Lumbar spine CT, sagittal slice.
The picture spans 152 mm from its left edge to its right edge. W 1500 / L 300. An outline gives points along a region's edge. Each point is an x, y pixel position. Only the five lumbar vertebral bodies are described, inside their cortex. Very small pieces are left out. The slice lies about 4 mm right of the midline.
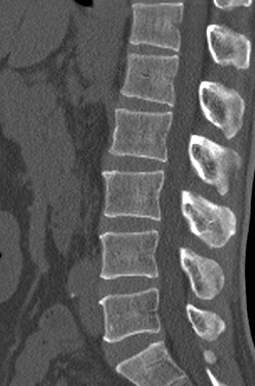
Findings: Lumbar vertebral bodies on this slice: L1, L2, L3, L4 and L5. The cancellous bone measures about 180 HU at L1, 170 HU at L2, 180 HU at L3, 180 HU at L4 and 160 HU at L5. The angle between the upper endplate of L1 and the lower endplate of L5 is about 15°. Heights of L1 within the cortex: about 24 mm anterior, 25 mm central, 28 mm posterior.
The L1 body is at outline (130, 54) (177, 56) (177, 71) (170, 78) (172, 104) (122, 92) (128, 78).
Position of the L2 body: outline (117, 110) (170, 115) (162, 139) (165, 159) (112, 152) (118, 128).
L3 body: outline (157, 172) (162, 174) (156, 195) (158, 219) (135, 214) (105, 214) (108, 201) (108, 183) (105, 173).
L4 body: outline (144, 232) (155, 232) (156, 234) (156, 242) (152, 253) (156, 269) (155, 276) (148, 274) (118, 274) (110, 278) (103, 276) (105, 244) (102, 236) (106, 234) (142, 234).
Position of the L5 body: outline (152, 289) (156, 291) (154, 313) (158, 330) (134, 331) (116, 340) (108, 340) (104, 300) (109, 296) (133, 296).